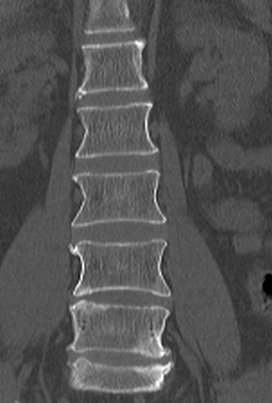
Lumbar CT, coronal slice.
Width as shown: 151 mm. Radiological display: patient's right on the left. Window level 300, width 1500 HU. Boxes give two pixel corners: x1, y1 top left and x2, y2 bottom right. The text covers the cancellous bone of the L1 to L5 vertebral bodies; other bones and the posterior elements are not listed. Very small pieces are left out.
L1 vertebral body: box x1=82 y1=43 x2=144 y2=93.
Position of the L2 vertebral body: box x1=78 y1=104 x2=155 y2=158.
Position of the L3 vertebral body: box x1=75 y1=172 x2=163 y2=226.
The L4 vertebral body is at box x1=77 y1=240 x2=169 y2=295.
The L5 vertebral body is at box x1=73 y1=303 x2=167 y2=355.
Lumbar vertebral bodies on this slice: L1, L2, L3, L4 and L5. Trabecular attenuation: 100 HU at L1, 110 HU at L2, 100 HU at L3, 90 HU at L4 and 150 HU at L5.